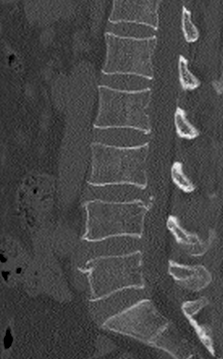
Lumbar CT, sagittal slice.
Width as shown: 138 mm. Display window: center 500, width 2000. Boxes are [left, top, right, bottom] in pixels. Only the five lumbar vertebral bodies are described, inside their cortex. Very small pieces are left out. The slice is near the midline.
The slice shows the L1, L2, L3, L4 and L5 vertebral bodies. The cancellous bone measures about 140 HU at L1, 130 HU at L2, 120 HU at L3, 80 HU at L4 and 110 HU at L5. Lordosis from the top of L1 to the bottom of L5 measures about 25°.
The L1 vertebral body is at box [105, 34, 154, 76].
Position of the L2 vertebral body: box [95, 87, 148, 131].
Position of the L3 vertebral body: box [90, 144, 146, 185].
L4 vertebral body: box [87, 201, 148, 240].
Position of the L5 vertebral body: box [86, 252, 142, 300].